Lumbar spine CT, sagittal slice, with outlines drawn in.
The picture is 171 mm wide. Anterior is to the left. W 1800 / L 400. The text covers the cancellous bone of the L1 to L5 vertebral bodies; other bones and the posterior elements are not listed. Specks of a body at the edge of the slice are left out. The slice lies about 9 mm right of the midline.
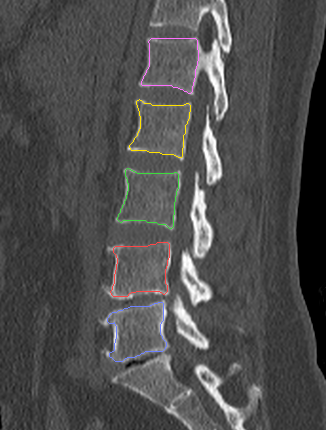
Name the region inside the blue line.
The body of L5.
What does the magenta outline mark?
The body of L1. Mean attenuation inside L1: about 140 HU.
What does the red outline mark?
The cancellous bone of the body of L4.
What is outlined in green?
The cancellous bone of the body of L3. The cancellous bone of L3 measures about 190 HU.
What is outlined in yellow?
The body of L2.